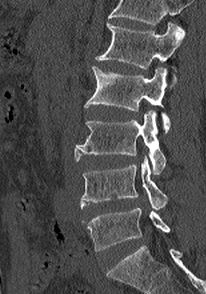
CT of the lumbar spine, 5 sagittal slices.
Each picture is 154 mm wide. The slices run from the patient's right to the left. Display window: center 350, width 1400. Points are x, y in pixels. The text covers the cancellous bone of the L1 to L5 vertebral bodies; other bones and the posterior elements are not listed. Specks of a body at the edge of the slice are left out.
Image 1, 12 mm right of the midline: L1 vertebral body at (136, 47); L2 vertebral body at (125, 91); L3 vertebral body at (106, 138); L4 vertebral body at (101, 185); L5 vertebral body at (113, 228).
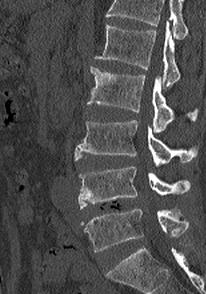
Image 2, 6 mm right of the midline: L1 vertebral body at (128, 45); L2 vertebral body at (121, 91); L3 vertebral body at (102, 138); L4 vertebral body at (104, 185); L5 vertebral body at (113, 228).
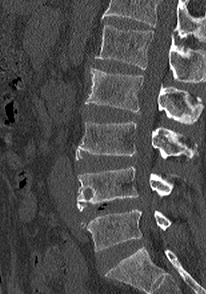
Image 3, near the midline: L1 vertebral body at (122, 45); L2 vertebral body at (118, 90); L3 vertebral body at (111, 139); L4 vertebral body at (107, 185); L5 vertebral body at (110, 229).
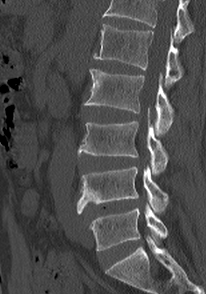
Image 4, 6 mm left of the midline: L1 vertebral body at (128, 46); L2 vertebral body at (116, 91); L3 vertebral body at (102, 139); L4 vertebral body at (111, 185); L5 vertebral body at (110, 230).
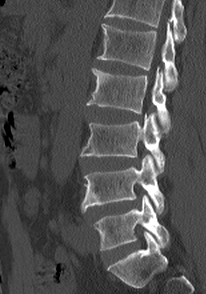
Image 5, 12 mm left of the midline: L1 vertebral body at (132, 47); L2 vertebral body at (114, 91); L3 vertebral body at (108, 140); L4 vertebral body at (104, 187); L5 vertebral body at (118, 229).
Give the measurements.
- Trabecular attenuation: 120 HU at L1, 140 HU at L2, 130 HU at L3, 140 HU at L4 and 160 HU at L5.
- Lordosis from the top of L1 to the bottom of L5 measures about 25°.
- Inside its endplates, L4 is about 21 mm high at the front, 19 mm centrally and 21 mm at the back.
- Heights of L1 within the cortex: about 26 mm anterior, 22 mm central, 28 mm posterior.